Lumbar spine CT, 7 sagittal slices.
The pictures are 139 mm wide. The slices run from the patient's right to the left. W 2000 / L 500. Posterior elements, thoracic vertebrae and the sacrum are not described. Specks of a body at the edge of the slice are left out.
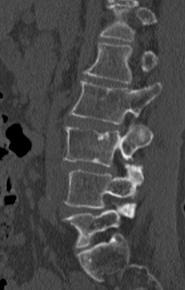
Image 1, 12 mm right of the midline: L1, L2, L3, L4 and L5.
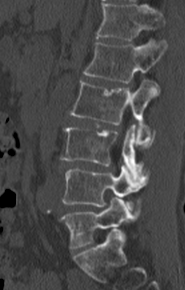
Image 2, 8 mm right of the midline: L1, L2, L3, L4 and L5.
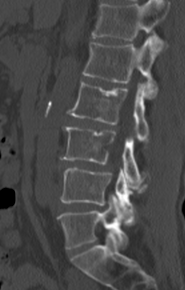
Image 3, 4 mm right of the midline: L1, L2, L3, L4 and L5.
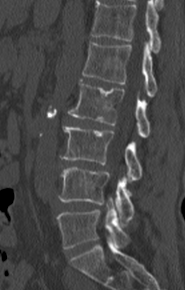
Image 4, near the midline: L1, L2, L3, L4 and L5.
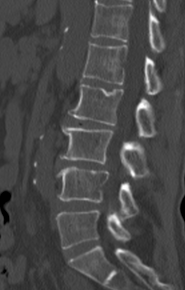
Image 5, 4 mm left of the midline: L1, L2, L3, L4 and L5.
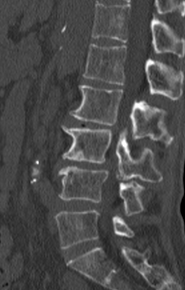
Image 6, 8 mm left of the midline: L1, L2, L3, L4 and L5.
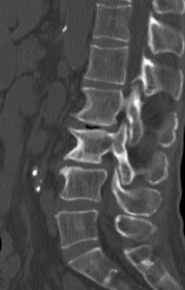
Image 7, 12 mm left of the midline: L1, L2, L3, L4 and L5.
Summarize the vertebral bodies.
- Trabecular attenuation: 110 HU at L1, 110 HU at L2, 100 HU at L3, 120 HU at L4 and 120 HU at L5.
- The angle between the upper endplate of L1 and the lower endplate of L5 is about 20°.
- Inside its endplates, L3 is about 24 mm high at the front, 20 mm centrally and 24 mm at the back.
- Heights of L5 within the cortex: about 25 mm anterior, 19 mm central, 20 mm posterior.